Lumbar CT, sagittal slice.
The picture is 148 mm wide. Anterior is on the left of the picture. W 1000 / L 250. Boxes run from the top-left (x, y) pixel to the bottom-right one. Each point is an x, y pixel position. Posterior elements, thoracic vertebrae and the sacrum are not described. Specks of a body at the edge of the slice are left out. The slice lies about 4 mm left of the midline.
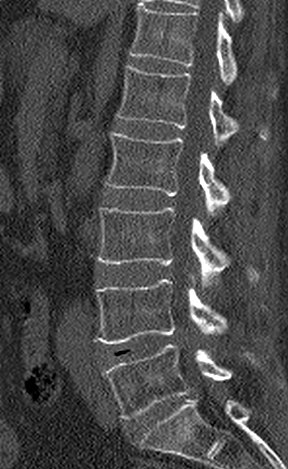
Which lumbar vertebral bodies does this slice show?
L1, L2, L3, L4 and L5.
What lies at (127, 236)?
The L3 vertebral body.
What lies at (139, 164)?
The L2 vertebral body.
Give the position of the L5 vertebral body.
Box (108, 348) to (185, 418).
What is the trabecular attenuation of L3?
The cancellous bone of L3 measures about 80 HU.
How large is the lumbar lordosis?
Lordosis from the top of L1 to the bottom of L5 measures about 30°.